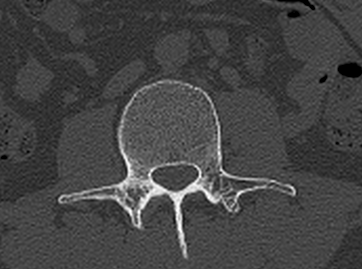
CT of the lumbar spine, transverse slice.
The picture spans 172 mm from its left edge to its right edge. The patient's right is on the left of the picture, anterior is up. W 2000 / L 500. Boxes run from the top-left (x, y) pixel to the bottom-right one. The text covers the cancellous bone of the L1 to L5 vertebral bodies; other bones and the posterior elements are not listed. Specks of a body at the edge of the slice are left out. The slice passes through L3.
The slice cuts through the L3 vertebral body. Here it is about 47 mm across and 43 mm from front to back. Mean attenuation inside L3: about 160 HU.
{"L3 body": "box (121, 83) to (220, 174)"}